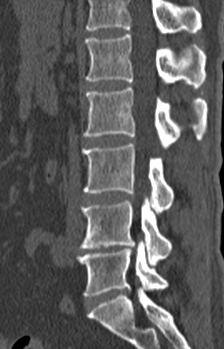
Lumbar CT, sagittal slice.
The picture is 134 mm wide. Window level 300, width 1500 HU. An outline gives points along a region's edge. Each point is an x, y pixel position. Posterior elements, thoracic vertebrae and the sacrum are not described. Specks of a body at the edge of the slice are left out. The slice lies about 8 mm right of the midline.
The slice shows the L1, L2, L3, L4 and L5 vertebral bodies. Trabecular attenuation: 220 HU at L1, 220 HU at L2, 200 HU at L3, 160 HU at L4 and 160 HU at L5.
{"L1 vertebral body": "outline 123,38 128,38 128,53 123,58 128,61 132,77 89,80 93,56 88,40", "L2 vertebral body": "outline 128,90 132,92 132,102 128,108 132,119 132,134 108,132 88,135 91,124 91,99 88,95 108,95", "L3 vertebral body": "outline 127,146 132,147 132,191 109,188 89,192 90,152", "L4 vertebral body": "outline 122,203 128,203 130,207 130,243 98,242 85,247 91,225 86,211 91,207 114,207", "L5 vertebral body": "outline 120,252 128,252 127,266 123,274 123,280 128,288 109,287 95,295 87,295 91,275 90,268 83,259 88,255 112,255"}